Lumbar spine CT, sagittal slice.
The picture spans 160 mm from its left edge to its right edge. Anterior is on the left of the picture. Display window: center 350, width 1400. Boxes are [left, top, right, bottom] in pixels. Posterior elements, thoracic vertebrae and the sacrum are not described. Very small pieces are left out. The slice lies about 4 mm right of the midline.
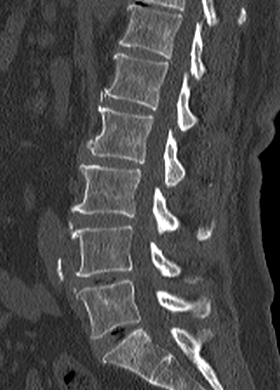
{"L1 vertebral body": "box [108, 55, 166, 108]", "L2 vertebral body": "box [94, 109, 150, 162]", "L3 vertebral body": "box [80, 167, 138, 215]", "L4 vertebral body": "box [78, 226, 131, 276]", "L5 vertebral body": "box [78, 281, 138, 337]"}
Lumbar vertebral bodies on this slice: L1, L2, L3, L4 and L5. The cancellous bone measures about 180 HU at L1, 190 HU at L2, 160 HU at L3, 160 HU at L4 and 200 HU at L5.